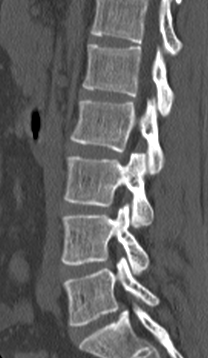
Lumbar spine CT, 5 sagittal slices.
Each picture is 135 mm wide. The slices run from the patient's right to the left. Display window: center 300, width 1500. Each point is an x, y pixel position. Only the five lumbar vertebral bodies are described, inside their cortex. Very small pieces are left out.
Image 1, 12 mm right of the midline: L1 body at (111, 69); L2 body at (101, 123); L3 body at (92, 179); L4 body at (87, 236); L5 body at (90, 296).
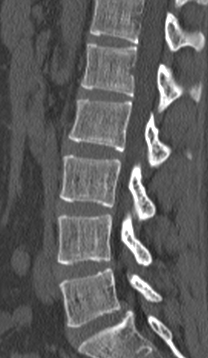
Image 2, 6 mm right of the midline: L1 body at (107, 67); L2 body at (97, 122); L3 body at (86, 179); L4 body at (82, 238); L5 body at (86, 297).
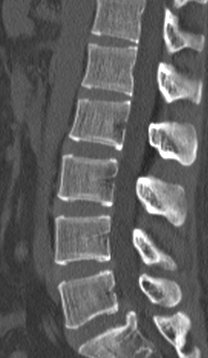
Image 3, near the midline: L1 body at (109, 68); L2 body at (94, 122); L3 body at (80, 180); L4 body at (74, 234); L5 body at (82, 298).
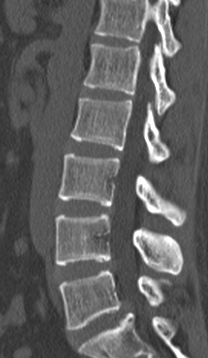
Image 4, 6 mm left of the midline: L1 body at (114, 68); L2 body at (105, 122); L3 body at (83, 177); L4 body at (73, 233); L5 body at (84, 298).
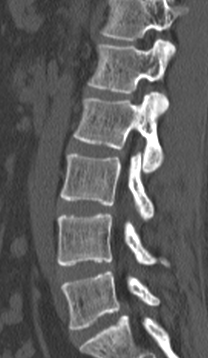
Image 5, 12 mm left of the midline: L1 body at (123, 65); L2 body at (105, 122); L3 body at (88, 178); L4 body at (81, 238); L5 body at (88, 298).
Trabecular attenuation: 200 HU at L1, 220 HU at L2, 220 HU at L3, 230 HU at L4 and 210 HU at L5. Lordosis from the top of L1 to the bottom of L5 measures about 30°. Heights of L4 within the cortex: about 28 mm anterior, 27 mm central, 27 mm posterior. Inside its endplates, L5 is about 30 mm high at the front, 21 mm centrally and 24 mm at the back.